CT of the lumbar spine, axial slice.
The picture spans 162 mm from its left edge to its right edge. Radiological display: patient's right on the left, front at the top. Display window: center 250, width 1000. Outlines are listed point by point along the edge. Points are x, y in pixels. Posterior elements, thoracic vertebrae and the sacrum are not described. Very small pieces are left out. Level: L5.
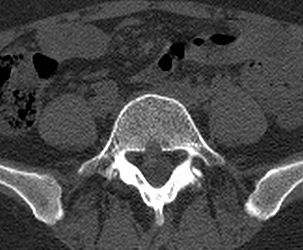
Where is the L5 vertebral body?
Outline 146,95 182,106 201,143 195,148 150,146 112,152 109,141 119,118 130,104.
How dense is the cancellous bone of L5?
The cancellous bone of L5 measures about 210 HU.